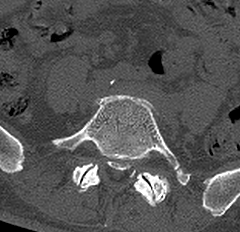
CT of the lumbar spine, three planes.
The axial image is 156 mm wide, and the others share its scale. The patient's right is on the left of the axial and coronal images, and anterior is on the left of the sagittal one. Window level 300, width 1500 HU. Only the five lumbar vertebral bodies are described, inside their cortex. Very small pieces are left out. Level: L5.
Image 1, axial: L5, about 240 HU.
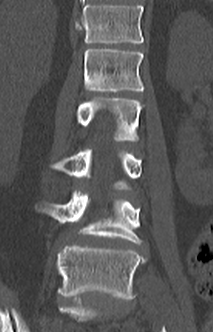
Image 2, coronal: L1, L2, L3, L4 and L5.
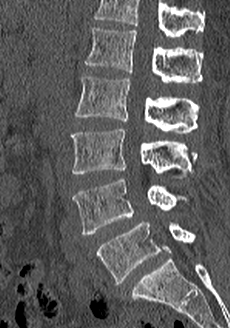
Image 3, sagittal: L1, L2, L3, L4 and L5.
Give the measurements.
Summary: The cancellous bone measures about 200 HU at L1, 200 HU at L2, 200 HU at L3, 210 HU at L4 and 220 HU at L5. The angle between the upper endplate of L1 and the lower endplate of L5 is about 40°. Heights of L4 within the cortex: about 26 mm anterior, 21 mm central, 22 mm posterior. Heights of L3 within the cortex: about 26 mm anterior, 23 mm central, 25 mm posterior.